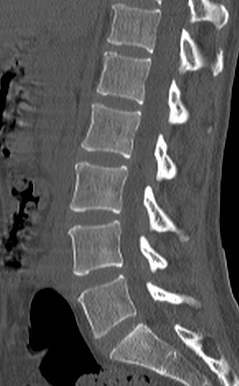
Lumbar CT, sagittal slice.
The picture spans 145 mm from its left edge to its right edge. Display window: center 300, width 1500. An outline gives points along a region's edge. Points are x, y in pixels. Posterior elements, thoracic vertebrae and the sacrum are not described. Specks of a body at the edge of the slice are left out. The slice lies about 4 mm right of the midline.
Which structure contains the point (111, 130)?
The body of L2.
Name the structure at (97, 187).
The body of L3.
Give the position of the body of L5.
Outline (121, 278) (125, 282) (125, 292) (135, 312) (123, 316) (97, 336) (81, 298) (86, 291) (102, 288).
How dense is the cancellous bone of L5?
Trabecular attenuation at L5 is about 220 HU.
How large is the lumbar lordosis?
Lordosis from the top of L1 to the bottom of L5 measures about 45°.